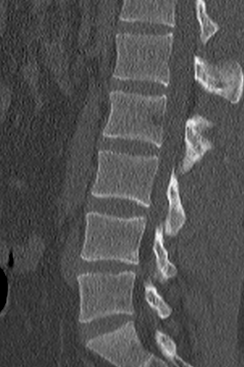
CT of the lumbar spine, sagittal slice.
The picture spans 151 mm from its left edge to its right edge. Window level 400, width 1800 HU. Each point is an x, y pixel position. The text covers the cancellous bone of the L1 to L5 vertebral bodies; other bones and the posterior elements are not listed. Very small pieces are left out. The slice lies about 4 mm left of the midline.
- The slice cuts through L1, L2, L3, L4 and L5.
- Trabecular attenuation: 180 HU at L1, 190 HU at L2, 180 HU at L3, 180 HU at L4 and 200 HU at L5.
- The angle between the upper endplate of L1 and the lower endplate of L5 is about 10°.
Position of the body of L1: (140, 57).
The body of L2 is at (132, 114).
Body of L3: (118, 175).
The body of L4 is at (106, 238).
Position of the body of L5: (101, 294).